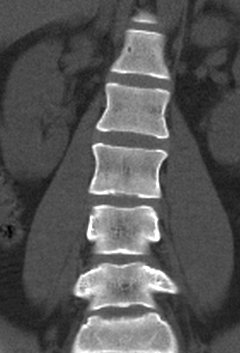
Lumbar CT, coronal slice.
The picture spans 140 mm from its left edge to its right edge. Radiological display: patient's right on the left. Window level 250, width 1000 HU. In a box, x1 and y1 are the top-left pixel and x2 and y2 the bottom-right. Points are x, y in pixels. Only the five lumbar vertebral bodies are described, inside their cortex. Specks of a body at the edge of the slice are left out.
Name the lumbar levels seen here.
L1, L2, L3, L4 and L5.
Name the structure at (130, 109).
The body of L2.
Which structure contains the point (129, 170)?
The body of L3.
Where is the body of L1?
Box x1=115 y1=35 x2=166 y2=75.
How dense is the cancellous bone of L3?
Mean attenuation inside L3: about 270 HU.